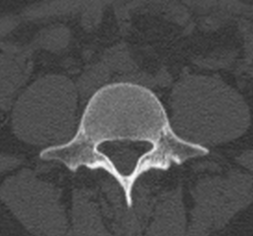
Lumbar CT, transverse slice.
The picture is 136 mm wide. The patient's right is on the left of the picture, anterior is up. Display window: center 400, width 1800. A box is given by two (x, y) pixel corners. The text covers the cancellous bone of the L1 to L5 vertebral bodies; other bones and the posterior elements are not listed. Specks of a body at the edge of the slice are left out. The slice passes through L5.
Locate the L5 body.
Box (85, 85)-(165, 143).
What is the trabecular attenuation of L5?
Mean attenuation inside L5: about 270 HU.